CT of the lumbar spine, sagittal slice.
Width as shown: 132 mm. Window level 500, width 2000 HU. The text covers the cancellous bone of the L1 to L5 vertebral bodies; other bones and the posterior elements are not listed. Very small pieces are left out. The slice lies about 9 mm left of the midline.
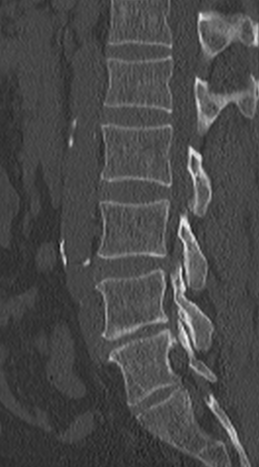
The slice shows the L1, L2, L3, L4 and L5 vertebral bodies. Trabecular attenuation: 120 HU at L1, 120 HU at L2, 110 HU at L3, 110 HU at L4 and 160 HU at L5.